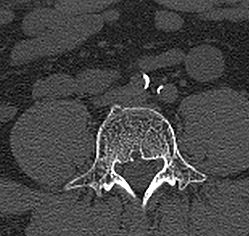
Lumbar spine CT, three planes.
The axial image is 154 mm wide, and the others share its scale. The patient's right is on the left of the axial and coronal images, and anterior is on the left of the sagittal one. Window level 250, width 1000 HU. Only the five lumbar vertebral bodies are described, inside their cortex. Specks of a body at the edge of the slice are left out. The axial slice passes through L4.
Image 1, axial: L4, about 110 HU.
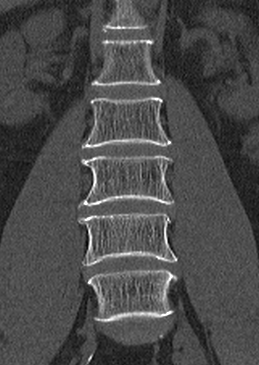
Image 2, coronal: L1, L2, L3, L4 and L5.
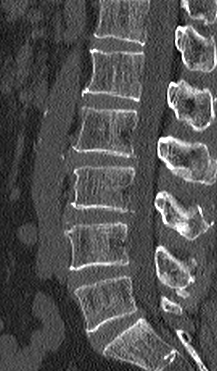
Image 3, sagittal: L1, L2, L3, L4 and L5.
Summary: The cancellous bone measures about 90 HU at L1, 80 HU at L2, 100 HU at L3, 100 HU at L4 and 110 HU at L5. Lordosis from the top of L1 to the bottom of L5 measures about 25°. Heights of L3 within the cortex: about 25 mm anterior, 23 mm central, 26 mm posterior. Inside its endplates, L4 is about 26 mm high at the front, 23 mm centrally and 25 mm at the back.